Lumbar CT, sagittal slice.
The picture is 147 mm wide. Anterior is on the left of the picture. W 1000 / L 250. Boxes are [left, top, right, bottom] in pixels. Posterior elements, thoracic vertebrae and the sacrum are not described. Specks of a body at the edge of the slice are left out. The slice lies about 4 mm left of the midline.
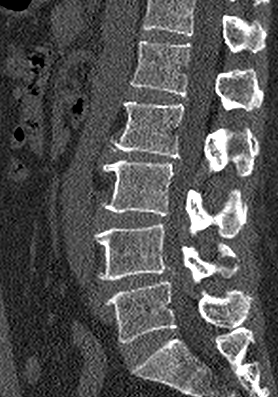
Lumbar vertebral bodies on this slice: L1, L2, L3, L4 and L5.
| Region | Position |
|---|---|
| L1 body | box [134, 43, 188, 93] |
| L2 body | box [119, 104, 182, 155] |
| L3 body | box [111, 165, 170, 214] |
| L4 body | box [102, 227, 161, 279] |
| L5 body | box [114, 284, 172, 341] |